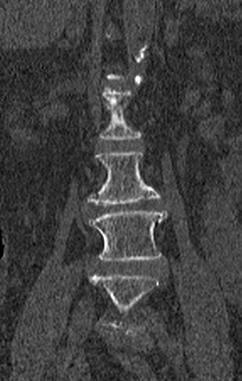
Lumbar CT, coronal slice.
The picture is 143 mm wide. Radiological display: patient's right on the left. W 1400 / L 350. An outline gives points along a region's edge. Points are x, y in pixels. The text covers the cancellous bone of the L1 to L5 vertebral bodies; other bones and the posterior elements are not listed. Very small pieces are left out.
Findings: The slice shows the L2, L3, L4 and L5 vertebral bodies.
L2 body, in 2 parts: outline 116,125 121,125 125,129 132,131 136,136 133,138 105,138 104,134; outline 107,92 111,94 117,94 118,97 117,98 108,98 106,96.
Position of the L3 body: outline 136,152 141,155 135,163 137,178 146,190 155,195 145,199 131,199 111,204 99,204 95,201 93,197 96,194 101,194 111,179 109,166 99,156 128,155.
The L4 body is at outline 125,212 160,214 160,219 150,227 152,243 159,253 157,258 103,260 108,241 101,229 93,226 91,221 101,221 113,214.
Position of the L5 body: outline 111,277 151,278 156,280 157,285 123,305 108,289 98,284 100,278.